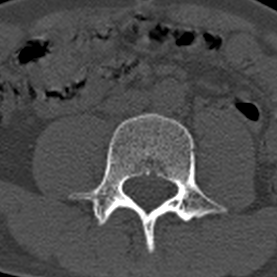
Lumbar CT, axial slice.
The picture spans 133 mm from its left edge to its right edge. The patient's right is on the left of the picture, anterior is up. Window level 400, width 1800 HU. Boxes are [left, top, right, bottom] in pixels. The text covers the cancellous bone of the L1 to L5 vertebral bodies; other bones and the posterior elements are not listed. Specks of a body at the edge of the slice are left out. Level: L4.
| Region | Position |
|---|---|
| L4 vertebral body | box [110, 118, 191, 180] |
The slice cuts through the L4 vertebral body. Cross-sectional area of the cancellous bone of L4: about 9.4 cm². Trabecular attenuation at L4 is about 220 HU.